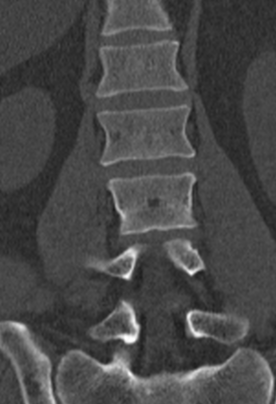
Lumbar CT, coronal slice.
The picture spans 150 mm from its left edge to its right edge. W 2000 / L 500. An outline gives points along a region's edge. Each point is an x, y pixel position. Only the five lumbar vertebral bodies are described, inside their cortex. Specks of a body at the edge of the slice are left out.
{"L1 vertebral body": "outline (167, 42) (176, 45) (174, 72) (184, 89) (147, 88) (99, 95) (107, 73) (103, 49)", "L2 vertebral body": "outline (177, 108) (189, 110) (185, 117) (183, 134) (192, 149) (191, 156) (120, 158) (104, 162) (110, 136) (99, 115)", "L3 vertebral body": "outline (157, 176) (192, 177) (188, 204) (191, 224) (124, 231) (127, 219) (119, 210) (112, 182), except outline (146, 197) (161, 198) (161, 207) (157, 210) (150, 210) (146, 208) (144, 204)", "L4 vertebral body": "outline (171, 243) (184, 243) (193, 253) (196, 254) (197, 260) (195, 263) (190, 266) (182, 263) (173, 253)"}
Lumbar vertebral bodies on this slice: L1, L2, L3 and L4. The cancellous bone measures about 180 HU at L1, 170 HU at L2 and 220 HU at L3.